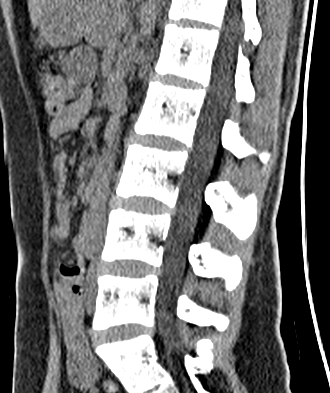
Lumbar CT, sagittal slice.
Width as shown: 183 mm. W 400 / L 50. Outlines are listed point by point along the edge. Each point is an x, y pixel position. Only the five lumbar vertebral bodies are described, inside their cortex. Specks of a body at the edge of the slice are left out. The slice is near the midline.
Findings: The slice cuts through L1, L2, L3, L4 and L5. The cancellous bone measures about 220 HU at L4 and 250 HU at L5. Lordosis from the top of L1 to the bottom of L5 measures about 10°. Inside its endplates, L4 is about 26 mm high at the front, 23 mm centrally and 27 mm at the back.
The body of L1 is at outline 171,26 176,30 214,31 207,82 159,70.
The body of L2 is at outline 153,84 203,90 196,113 186,119 194,120 188,142 175,135 138,130.
Body of L3: outline 134,145 185,153 180,176 164,179 176,189 172,203 158,196 119,191.
The body of L4 is at outline 114,212 167,218 157,263 143,257 104,255.
Position of the body of L5: outline 103,277 154,277 156,284 151,297 151,322 121,320 95,329 100,312 100,280.